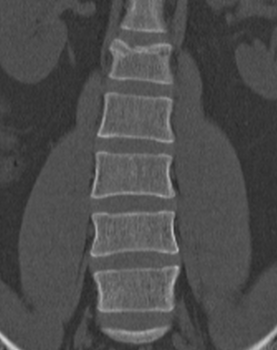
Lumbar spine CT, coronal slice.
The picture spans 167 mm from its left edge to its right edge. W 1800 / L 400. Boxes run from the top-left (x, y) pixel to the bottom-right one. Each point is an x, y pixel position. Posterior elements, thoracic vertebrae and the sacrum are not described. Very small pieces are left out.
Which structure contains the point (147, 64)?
The body of L1.
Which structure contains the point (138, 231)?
The body of L4.
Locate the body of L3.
Box (93, 154) to (173, 197).
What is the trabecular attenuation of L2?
Trabecular attenuation at L2 is about 170 HU.